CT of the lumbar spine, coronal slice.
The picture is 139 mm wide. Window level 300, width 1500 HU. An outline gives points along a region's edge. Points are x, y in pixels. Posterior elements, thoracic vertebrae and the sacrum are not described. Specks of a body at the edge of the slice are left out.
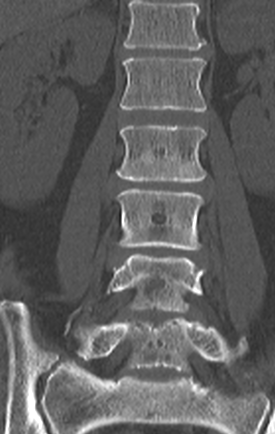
The slice cuts through L1, L2, L3, L4 and L5.
{"L1 body": "outline (141, 59) (204, 62) (197, 79) (197, 89) (204, 110) (176, 106) (124, 108) (122, 104) (130, 86) (127, 63)", "L2 body": "outline (126, 128) (199, 128) (204, 135) (197, 143) (196, 159) (203, 176) (196, 180) (123, 177) (120, 173) (128, 157) (122, 134)", "L3 body": "outline (130, 191) (175, 193) (199, 198) (193, 222) (195, 246) (161, 243) (127, 245) (125, 241) (129, 235) (120, 198), with a gap at outline (152, 213) (166, 214) (169, 216) (170, 221) (167, 225) (152, 225) (149, 222) (149, 216)", "L4 body": "outline (135, 258) (157, 262) (188, 262) (193, 270) (197, 272) (197, 284) (193, 288) (183, 284) (176, 284) (168, 278) (145, 276) (139, 280) (135, 280) (130, 285) (116, 286) (114, 284) (118, 272); outline (165, 303) (177, 303) (179, 307) (166, 307)", "L5 body": "outline (150, 348) (172, 348) (177, 352) (183, 366) (179, 367) (165, 364) (138, 365) (137, 359); outline (175, 323) (189, 326) (200, 333) (206, 341) (200, 345) (193, 345) (183, 333) (180, 332) (176, 335) (163, 331) (166, 325) (173, 325)"}